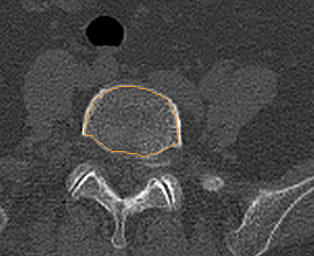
CT of the lumbar spine, axial slice, with colored outlines.
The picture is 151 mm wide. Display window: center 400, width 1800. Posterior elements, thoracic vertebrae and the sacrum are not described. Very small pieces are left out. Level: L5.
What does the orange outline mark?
The cancellous bone of the L5 vertebral body.